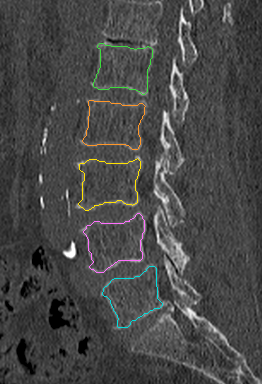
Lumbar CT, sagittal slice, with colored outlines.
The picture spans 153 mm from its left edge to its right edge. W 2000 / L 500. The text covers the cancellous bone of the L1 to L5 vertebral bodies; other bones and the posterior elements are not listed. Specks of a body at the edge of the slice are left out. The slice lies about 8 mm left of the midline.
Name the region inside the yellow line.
The cancellous bone of the L3 vertebral body. Trabecular attenuation at L3 is about 60 HU.
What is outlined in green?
The cancellous bone of the L1 vertebral body.
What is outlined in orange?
The cancellous bone of the L2 vertebral body. The cancellous bone of L2 measures about 70 HU.
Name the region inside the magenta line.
The cancellous bone of the L4 vertebral body. Trabecular attenuation at L4 is about 80 HU.
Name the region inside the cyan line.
The cancellous bone of the L5 vertebral body. The cancellous bone of L5 measures about 100 HU.